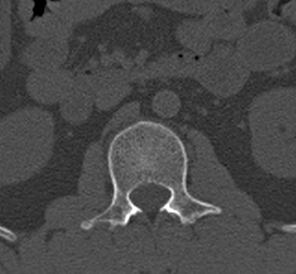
Lumbar CT, axial slice.
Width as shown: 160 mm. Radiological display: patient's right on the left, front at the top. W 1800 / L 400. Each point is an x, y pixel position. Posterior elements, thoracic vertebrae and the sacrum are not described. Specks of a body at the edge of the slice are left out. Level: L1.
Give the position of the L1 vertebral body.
(146, 151).
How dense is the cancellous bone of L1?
Mean attenuation inside L1: about 200 HU.